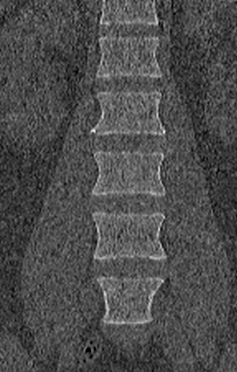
Lumbar spine CT, coronal slice.
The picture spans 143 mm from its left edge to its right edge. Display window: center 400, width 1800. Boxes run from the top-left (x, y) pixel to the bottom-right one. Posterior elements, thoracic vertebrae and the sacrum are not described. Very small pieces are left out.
- The slice shows the L1, L2, L3, L4 and L5 vertebral bodies.
- The cancellous bone measures about 160 HU at L1, 190 HU at L2, 200 HU at L3, 160 HU at L4 and 190 HU at L5.
Body of L1: box (97, 39) to (160, 76).
The body of L2 is at box (94, 94) to (163, 134).
Position of the body of L3: box (94, 155) to (163, 195).
The body of L4 is at box (92, 214) to (165, 259).
The body of L5 is at box (99, 279) to (162, 322).